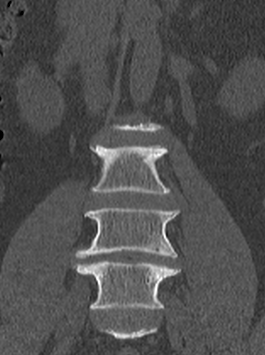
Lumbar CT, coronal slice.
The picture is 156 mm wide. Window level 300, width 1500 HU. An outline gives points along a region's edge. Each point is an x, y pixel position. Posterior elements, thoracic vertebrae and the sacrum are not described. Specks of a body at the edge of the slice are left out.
Lumbar vertebral bodies on this slice: L3, L4 and L5.
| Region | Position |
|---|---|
| L3 body | outline 120,149 155,150 157,154 150,159 151,168 165,192 147,193 126,189 99,192 96,189 104,180 109,160 |
| L4 body | outline 108,210 174,213 163,225 164,238 174,256 139,247 116,247 92,254 100,233 100,222 92,214 |
| L5 body | outline 108,264 139,264 166,270 153,295 160,308 97,308 100,283 90,268 |